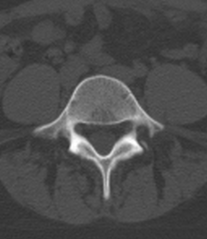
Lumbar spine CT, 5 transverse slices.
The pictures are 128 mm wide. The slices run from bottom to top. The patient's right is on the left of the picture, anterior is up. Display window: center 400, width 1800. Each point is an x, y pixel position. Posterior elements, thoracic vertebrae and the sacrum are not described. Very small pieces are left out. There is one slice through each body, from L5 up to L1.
Image 1, axial: L5 vertebral body at (103, 100).
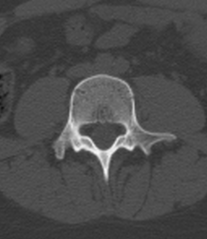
Image 2, axial: L4 vertebral body at (105, 98).
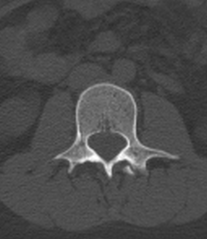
Image 3, axial: L3 vertebral body at (102, 107).
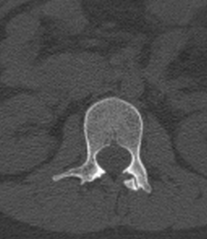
Image 4, axial: L2 vertebral body at (112, 121).
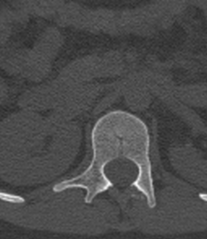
Image 5, axial: L1 vertebral body at (119, 134).
The cancellous bone measures about 270 HU at L1, 280 HU at L2, 270 HU at L3, 260 HU at L4 and 270 HU at L5.